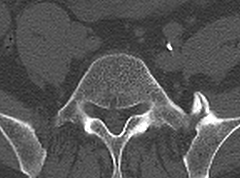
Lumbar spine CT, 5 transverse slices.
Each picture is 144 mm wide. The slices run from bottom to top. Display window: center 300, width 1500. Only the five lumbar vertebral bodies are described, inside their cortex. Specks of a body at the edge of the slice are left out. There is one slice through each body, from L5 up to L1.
Image 1, axial: L5, about 100 HU.
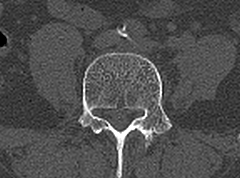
Image 2, axial: L4, about 100 HU.
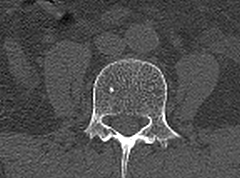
Image 3, axial: L3, about 100 HU.
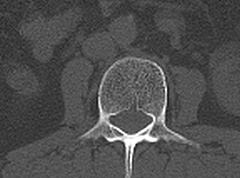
Image 4, axial: L2, about 100 HU.
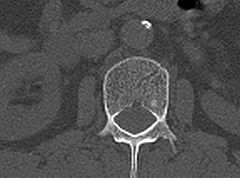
Image 5, axial: L1, about 120 HU.
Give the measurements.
- The cancellous bone measures about 120 HU at L1, 110 HU at L2, 110 HU at L3, 100 HU at L4 and 100 HU at L5.